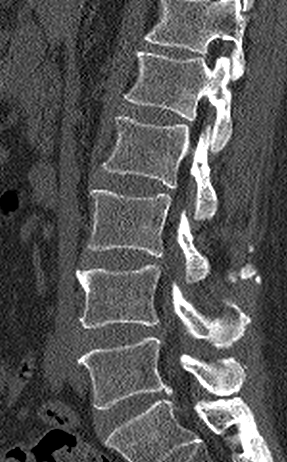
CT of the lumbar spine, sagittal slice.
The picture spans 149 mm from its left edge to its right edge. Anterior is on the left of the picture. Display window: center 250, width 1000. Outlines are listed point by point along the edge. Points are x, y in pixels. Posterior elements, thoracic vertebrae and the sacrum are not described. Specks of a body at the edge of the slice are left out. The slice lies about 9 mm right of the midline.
L1 vertebral body: outline (144, 53) (172, 61) (199, 59) (203, 63) (206, 83) (196, 100) (191, 119) (177, 109) (138, 104) (127, 99) (143, 76) (141, 56).
The L2 vertebral body is at outline (120, 117) (145, 126) (186, 129) (174, 187) (156, 177) (105, 168) (121, 138).
The L3 vertebral body is at outline (95, 192) (139, 199) (167, 196) (159, 255) (132, 246) (91, 248) (96, 230).
The L4 vertebral body is at outline (150, 268) (157, 271) (150, 300) (154, 323) (112, 321) (94, 327) (84, 324) (90, 290) (89, 273) (139, 272).
The L5 vertebral body is at outline (148, 340) (157, 342) (154, 369) (165, 391) (132, 392) (98, 407) (96, 383) (86, 358) (95, 351) (137, 346).
The slice shows the L1, L2, L3, L4 and L5 vertebral bodies. Trabecular attenuation: 140 HU at L1, 130 HU at L2, 120 HU at L3, 120 HU at L4 and 110 HU at L5.